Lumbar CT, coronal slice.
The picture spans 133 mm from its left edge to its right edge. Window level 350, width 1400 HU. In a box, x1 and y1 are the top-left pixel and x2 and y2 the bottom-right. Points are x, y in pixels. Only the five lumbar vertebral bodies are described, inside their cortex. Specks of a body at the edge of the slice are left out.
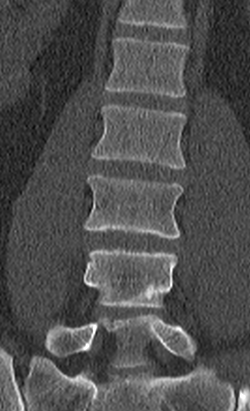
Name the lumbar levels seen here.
L1, L2, L3, L4 and L5.
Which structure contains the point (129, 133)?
The L2 vertebral body.
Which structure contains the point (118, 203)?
The L3 vertebral body.
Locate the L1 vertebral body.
Box x1=107 y1=39 x2=187 y2=95.
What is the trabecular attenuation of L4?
The cancellous bone of L4 measures about 200 HU.